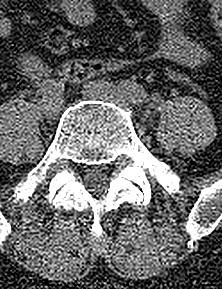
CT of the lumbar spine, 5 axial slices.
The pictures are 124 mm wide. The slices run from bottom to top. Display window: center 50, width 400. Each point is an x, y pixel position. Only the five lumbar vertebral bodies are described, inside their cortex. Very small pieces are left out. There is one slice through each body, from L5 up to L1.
Image 1, axial: L5 vertebral body at (93, 132).
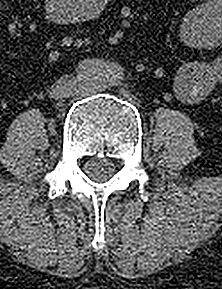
Image 2, axial: L4 vertebral body at (104, 125).
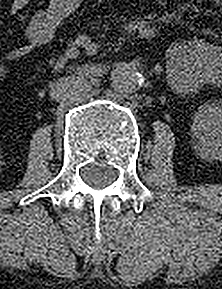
Image 3, axial: L3 vertebral body at (106, 127).
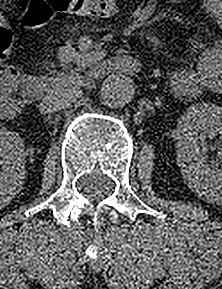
Image 4, axial: L2 vertebral body at (84, 148).
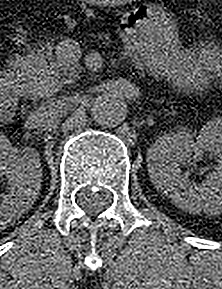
Image 5, axial: L1 vertebral body at (96, 158).
Summary: The cancellous bone measures about 100 HU at L1, 100 HU at L2, 90 HU at L3, 90 HU at L4 and 110 HU at L5.